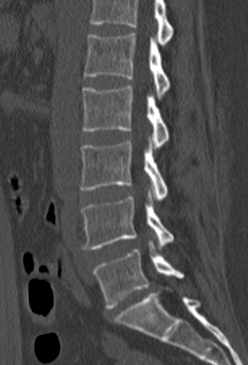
Lumbar CT, sagittal slice.
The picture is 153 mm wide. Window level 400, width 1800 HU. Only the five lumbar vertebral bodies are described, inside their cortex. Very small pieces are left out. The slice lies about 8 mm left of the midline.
Findings: The slice cuts through L1, L2, L3, L4 and L5. Trabecular attenuation: 150 HU at L1, 160 HU at L2, 140 HU at L3, 140 HU at L4 and 140 HU at L5.